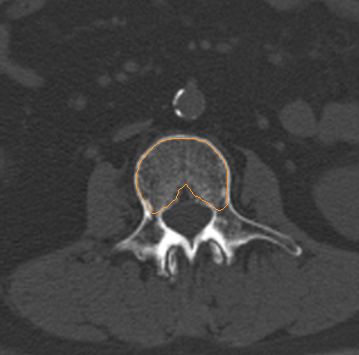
CT of the lumbar spine, transverse slice, with regions outlined in color.
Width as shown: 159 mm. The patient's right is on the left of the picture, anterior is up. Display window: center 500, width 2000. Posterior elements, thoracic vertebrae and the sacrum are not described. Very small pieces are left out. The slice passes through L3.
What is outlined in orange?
The body of L3.